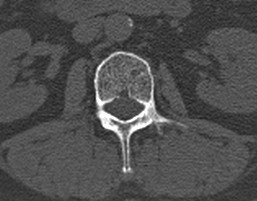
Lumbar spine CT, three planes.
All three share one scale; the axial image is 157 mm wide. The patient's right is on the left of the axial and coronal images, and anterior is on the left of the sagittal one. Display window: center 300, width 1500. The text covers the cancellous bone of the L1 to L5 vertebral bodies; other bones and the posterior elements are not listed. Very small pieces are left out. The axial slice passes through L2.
Image 1, axial: L2, about 130 HU.
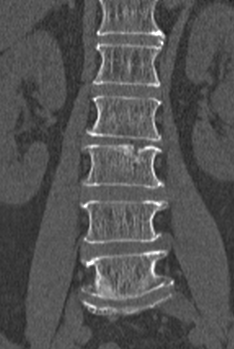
Image 2, coronal: L1, L2, L3, L4 and L5.
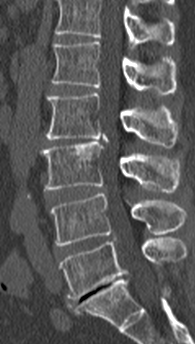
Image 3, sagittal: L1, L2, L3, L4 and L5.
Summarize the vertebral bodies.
Summary: The cancellous bone measures about 100 HU at L1, 110 HU at L2, 130 HU at L3, 130 HU at L4 and 140 HU at L5. The angle between the upper endplate of L1 and the lower endplate of L5 is about 40°. Heights of L5 within the cortex: about 23 mm anterior, 14 mm central, 16 mm posterior. Heights of L3 within the cortex: about 25 mm anterior, 22 mm central, 24 mm posterior.